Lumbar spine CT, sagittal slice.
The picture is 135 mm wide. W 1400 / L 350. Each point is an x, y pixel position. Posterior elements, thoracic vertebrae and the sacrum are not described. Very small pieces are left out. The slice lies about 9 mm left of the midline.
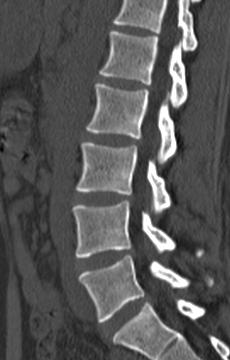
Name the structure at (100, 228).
The L4 vertebral body.
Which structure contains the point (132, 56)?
The L1 vertebral body.
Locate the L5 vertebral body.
(111, 287).
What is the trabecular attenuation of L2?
The cancellous bone of L2 measures about 280 HU.